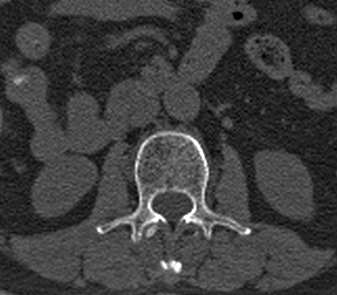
CT of the lumbar spine, axial slice.
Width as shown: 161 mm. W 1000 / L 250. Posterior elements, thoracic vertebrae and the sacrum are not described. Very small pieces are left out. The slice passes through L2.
The L2 vertebral body is shown. Here it is about 33 mm across and 32 mm from front to back. Trabecular attenuation at L2 is about 80 HU.